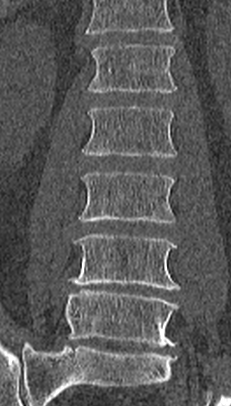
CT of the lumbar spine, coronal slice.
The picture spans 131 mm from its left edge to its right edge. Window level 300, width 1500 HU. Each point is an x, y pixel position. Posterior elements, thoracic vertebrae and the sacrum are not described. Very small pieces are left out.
- The slice cuts through L1, L2, L3, L4 and L5.
Body of L1: (118, 67).
Body of L2: (123, 130).
Position of the body of L3: (123, 195).
The body of L4 is at (125, 258).
Body of L5: (119, 316).